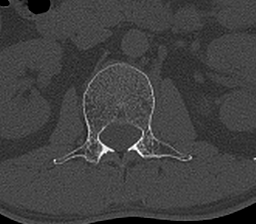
Lumbar spine CT, three planes.
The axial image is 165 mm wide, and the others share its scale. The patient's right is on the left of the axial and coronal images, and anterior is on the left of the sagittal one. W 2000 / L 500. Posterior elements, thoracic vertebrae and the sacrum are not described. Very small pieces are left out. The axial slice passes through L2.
Image 1, axial: L2, about 100 HU.
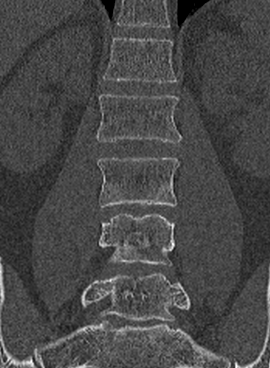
Image 2, coronal: L1, L2, L3, L4 and L5.
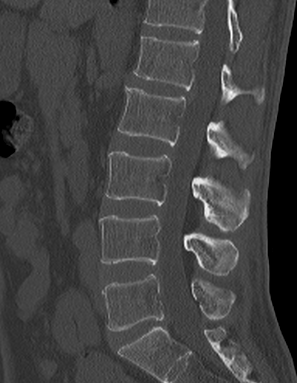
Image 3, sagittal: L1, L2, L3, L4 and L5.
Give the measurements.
The cancellous bone measures about 110 HU at L1, 100 HU at L2, 110 HU at L3, 100 HU at L4 and 110 HU at L5. The angle between the upper endplate of L1 and the lower endplate of L5 is about 25°. Inside its endplates, L3 is about 30 mm high at the front, 25 mm centrally and 29 mm at the back. Heights of L5 within the cortex: about 29 mm anterior, 23 mm central, 28 mm posterior.